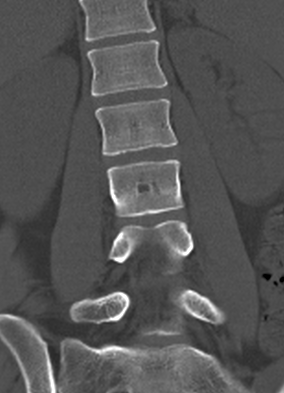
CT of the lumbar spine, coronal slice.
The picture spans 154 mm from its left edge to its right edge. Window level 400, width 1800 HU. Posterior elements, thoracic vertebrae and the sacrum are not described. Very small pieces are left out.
The slice shows the L1, L2, L3, L4 and L5 vertebral bodies.